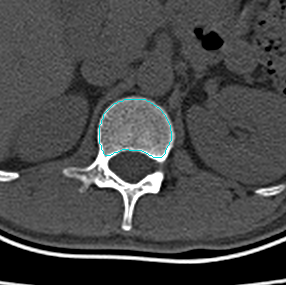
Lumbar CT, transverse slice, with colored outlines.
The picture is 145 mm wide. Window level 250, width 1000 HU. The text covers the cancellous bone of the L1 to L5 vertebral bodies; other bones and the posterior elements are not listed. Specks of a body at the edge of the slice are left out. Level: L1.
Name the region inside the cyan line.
The L1 vertebral body. Trabecular attenuation at L1 is about 240 HU.